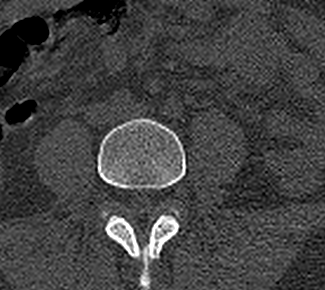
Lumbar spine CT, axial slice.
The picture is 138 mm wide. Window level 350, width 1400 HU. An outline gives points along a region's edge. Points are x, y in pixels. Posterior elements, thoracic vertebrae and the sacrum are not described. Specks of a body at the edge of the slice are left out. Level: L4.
- The L4 vertebral body is shown.
- Cross-sectional area of the cancellous bone of L4: about 7.8 cm².
- Mean attenuation inside L4: about 240 HU.
L4 vertebral body: outline 134,121 157,123 178,141 184,155 178,178 166,186 127,189 102,176 104,141.